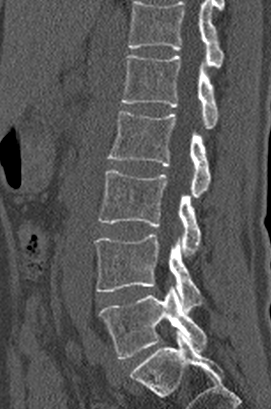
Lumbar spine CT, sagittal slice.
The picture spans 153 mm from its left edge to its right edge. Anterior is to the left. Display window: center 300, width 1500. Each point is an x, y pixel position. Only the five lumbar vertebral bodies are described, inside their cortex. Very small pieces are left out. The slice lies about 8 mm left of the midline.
Findings: The slice cuts through L1, L2, L3, L4 and L5. The cancellous bone measures about 110 HU at L1, 110 HU at L2, 110 HU at L3, 120 HU at L4 and 120 HU at L5.
The body of L1 is at (149, 80).
Position of the body of L2: (140, 138).
Position of the body of L3: (126, 198).
Position of the body of L4: (120, 263).
Position of the body of L5: (132, 325).